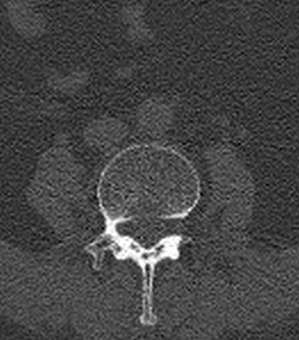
Lumbar spine CT, axial slice.
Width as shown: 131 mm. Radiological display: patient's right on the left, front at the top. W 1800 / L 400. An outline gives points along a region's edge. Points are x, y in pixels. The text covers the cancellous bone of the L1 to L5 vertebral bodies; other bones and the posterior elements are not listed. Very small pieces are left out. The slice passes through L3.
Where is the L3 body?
Outline 135,147 168,150 188,163 198,183 192,207 176,216 140,214 111,220 106,215 99,196 102,177 123,152.
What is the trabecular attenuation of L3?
Trabecular attenuation at L3 is about 80 HU.